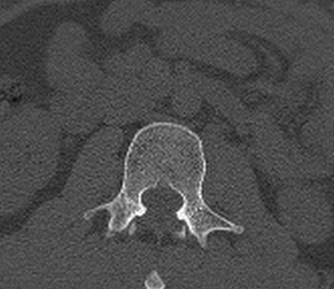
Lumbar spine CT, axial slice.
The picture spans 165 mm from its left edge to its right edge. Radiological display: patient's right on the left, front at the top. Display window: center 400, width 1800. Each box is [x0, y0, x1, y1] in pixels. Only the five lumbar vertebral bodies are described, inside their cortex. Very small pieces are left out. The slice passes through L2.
Position of the L2 body: box [125, 125, 204, 198].
The slice cuts through the L2 vertebral body. Here it is about 39 mm across and 36 mm from front to back. Mean attenuation inside L2: about 180 HU.